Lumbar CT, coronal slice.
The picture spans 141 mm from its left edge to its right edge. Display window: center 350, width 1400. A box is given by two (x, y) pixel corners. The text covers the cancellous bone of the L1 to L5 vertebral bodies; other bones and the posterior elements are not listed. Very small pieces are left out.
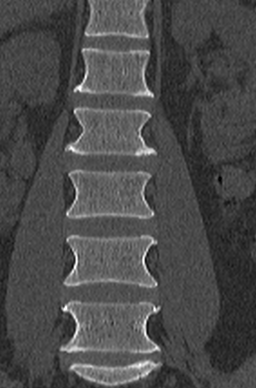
Position of the L1 body: box (82, 50)-(148, 96).
Position of the L2 body: box (72, 110)-(148, 154).
L3 body: box (69, 172)-(152, 217).
The L4 body is at box (66, 237)-(155, 286).
Position of the L5 body: box (67, 303)-(154, 351).
Findings: Lumbar vertebral bodies on this slice: L1, L2, L3, L4 and L5. The cancellous bone measures about 170 HU at L1, 190 HU at L2, 170 HU at L3, 180 HU at L4 and 170 HU at L5.